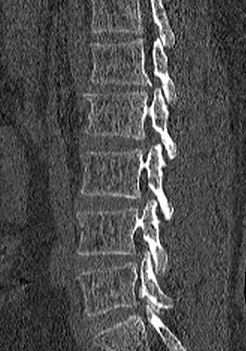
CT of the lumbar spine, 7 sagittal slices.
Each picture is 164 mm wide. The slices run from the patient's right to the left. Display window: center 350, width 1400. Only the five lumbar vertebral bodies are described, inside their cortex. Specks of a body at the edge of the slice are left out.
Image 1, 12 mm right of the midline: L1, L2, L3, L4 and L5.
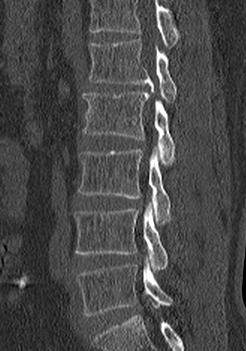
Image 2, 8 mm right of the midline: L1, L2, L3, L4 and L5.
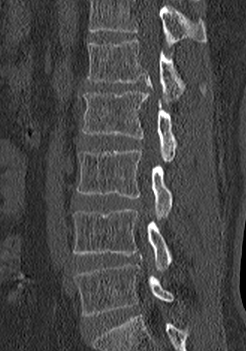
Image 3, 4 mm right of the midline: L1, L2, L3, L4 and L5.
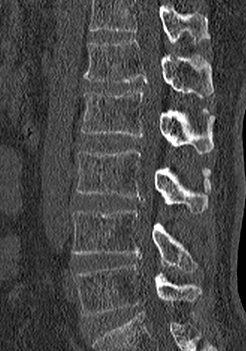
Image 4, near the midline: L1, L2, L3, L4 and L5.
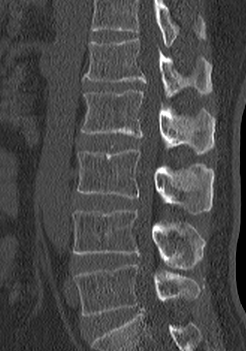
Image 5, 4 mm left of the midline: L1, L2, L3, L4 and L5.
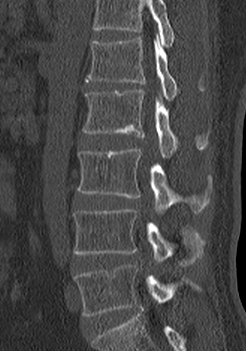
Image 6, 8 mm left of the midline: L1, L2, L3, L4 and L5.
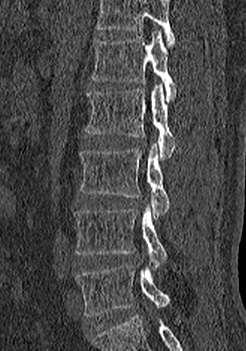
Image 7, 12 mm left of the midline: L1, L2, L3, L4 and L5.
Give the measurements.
Summary: Trabecular attenuation: 100 HU at L1, 100 HU at L2, 90 HU at L3, 80 HU at L4 and 100 HU at L5. The angle between the upper endplate of L1 and the lower endplate of L5 is under 10°. Heights of L3 within the cortex: about 26 mm anterior, 26 mm central, 31 mm posterior. Inside its endplates, L2 is about 26 mm high at the front, 22 mm centrally and 30 mm at the back.